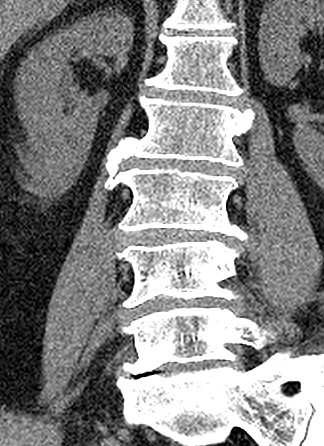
Lumbar spine CT, coronal slice.
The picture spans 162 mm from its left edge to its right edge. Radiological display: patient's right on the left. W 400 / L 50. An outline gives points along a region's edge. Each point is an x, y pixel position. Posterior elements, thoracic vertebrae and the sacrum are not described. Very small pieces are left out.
L1 body: outline 169,39 232,40 223,65 237,93 161,85 159,79 172,61.
L2 body: outline 149,101 221,107 240,115 240,132 229,136 239,163 128,152 151,132.
The L3 body is at outline 156,171 230,179 233,186 223,199 224,221 230,231 204,225 124,229 137,200 129,174.
The L4 body is at outline 177,245 219,245 223,252 229,254 231,272 209,280 212,286 221,293 177,293 164,289 154,291 130,305 138,288 139,274 127,258 127,251, with a gap at outline 192,267 194,269 198,269 201,274 178,275 176,273 178,269 182,268 188,269.
The L5 body is at outline 198,311 219,311 237,326 233,338 212,336 225,355 165,359 147,369 139,366 143,356 132,329 138,322.
The slice cuts through L1, L2, L3, L4 and L5. The cancellous bone measures about 110 HU at L1, 140 HU at L2, 160 HU at L3, 210 HU at L4 and 220 HU at L5.